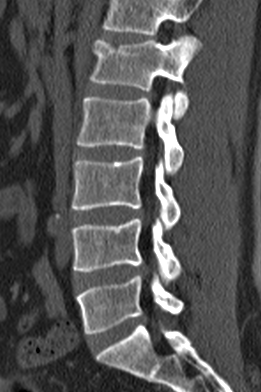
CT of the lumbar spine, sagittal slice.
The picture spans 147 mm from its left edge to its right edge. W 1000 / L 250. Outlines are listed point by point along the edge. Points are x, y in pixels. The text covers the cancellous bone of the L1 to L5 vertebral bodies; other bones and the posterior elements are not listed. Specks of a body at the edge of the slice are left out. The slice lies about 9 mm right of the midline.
L1 vertebral body: outline 147,42 154,43 161,54 147,89 94,80 101,63 95,49 98,43 115,50.
L2 vertebral body: outline 89,99 110,102 144,100 147,103 147,116 141,135 141,146 122,143 80,144 87,122 86,102.
Position of the L3 vertebral body: outline 136,160 141,163 136,181 136,206 129,203 111,203 79,209 74,206 78,188 78,163 119,166.
The L4 vertebral body is at outline 136,220 137,263 126,261 77,271 77,227 119,228.
Position of the L5 vertebral body: outline 136,279 138,313 100,331 88,332 80,297 95,288 124,286.
The slice cuts through L1, L2, L3, L4 and L5.